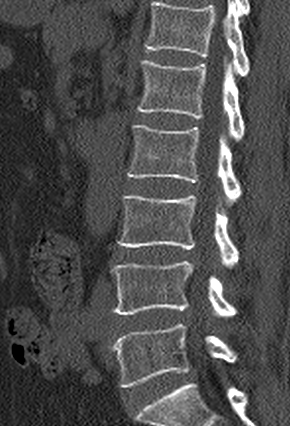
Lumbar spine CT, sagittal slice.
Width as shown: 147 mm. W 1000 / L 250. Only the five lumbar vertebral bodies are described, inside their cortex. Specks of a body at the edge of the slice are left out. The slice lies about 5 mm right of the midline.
Lumbar vertebral bodies on this slice: L1, L2, L3, L4 and L5. The angle between the upper endplate of L1 and the lower endplate of L5 is about 25°. Heights of L5 within the cortex: about 24 mm anterior, 19 mm central, 22 mm posterior.